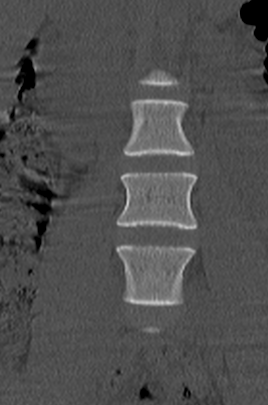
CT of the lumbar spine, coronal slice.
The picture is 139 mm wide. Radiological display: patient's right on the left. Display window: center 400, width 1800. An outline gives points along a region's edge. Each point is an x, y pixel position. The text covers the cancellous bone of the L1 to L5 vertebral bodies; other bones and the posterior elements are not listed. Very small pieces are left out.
Findings: Lumbar vertebral bodies on this slice: L1, L2, L3 and L4. Trabecular attenuation: 270 HU at L2, 260 HU at L3 and 280 HU at L4.
L1 vertebral body: outline 154,78 167,78 169,82 150,82.
The L2 vertebral body is at outline 135,102 180,102 183,109 179,113 179,132 191,152 128,155 126,149 134,140 138,127.
The L3 vertebral body is at outline 126,175 191,176 194,180 187,202 195,228 176,223 119,225 130,202.
L4 vertebral body: outline 126,247 184,248 193,252 179,273 176,302 146,304 130,301 132,277 124,257 119,253 119,248.